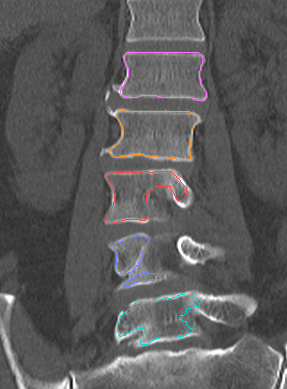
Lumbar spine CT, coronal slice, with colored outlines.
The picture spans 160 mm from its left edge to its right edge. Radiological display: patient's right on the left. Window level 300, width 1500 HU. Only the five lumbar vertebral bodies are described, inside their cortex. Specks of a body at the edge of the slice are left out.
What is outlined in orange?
The L2 vertebral body. Trabecular attenuation at L2 is about 180 HU.
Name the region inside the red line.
The L3 vertebral body.
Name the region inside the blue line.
The L4 vertebral body.
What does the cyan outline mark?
The L5 vertebral body. The cancellous bone of L5 measures about 160 HU.
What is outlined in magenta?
The L1 vertebral body.